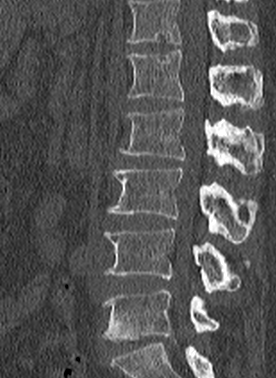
CT of the lumbar spine, sagittal slice.
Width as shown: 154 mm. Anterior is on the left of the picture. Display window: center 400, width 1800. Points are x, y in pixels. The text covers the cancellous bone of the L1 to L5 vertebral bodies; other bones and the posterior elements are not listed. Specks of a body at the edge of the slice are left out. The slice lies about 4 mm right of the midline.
L1 vertebral body: (155, 77).
Position of the L2 vertebral body: (157, 135).
L3 vertebral body: (151, 190).
Position of the L4 vertebral body: (142, 252).
L5 vertebral body: (142, 314).
The slice cuts through L1, L2, L3, L4 and L5. Trabecular attenuation: 170 HU at L1, 170 HU at L2, 150 HU at L3, 140 HU at L4 and 220 HU at L5. Inside its endplates, L1 is about 23 mm high at the front, 23 mm centrally and 27 mm at the back.